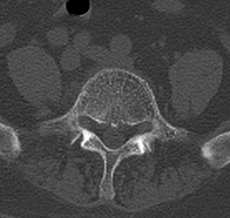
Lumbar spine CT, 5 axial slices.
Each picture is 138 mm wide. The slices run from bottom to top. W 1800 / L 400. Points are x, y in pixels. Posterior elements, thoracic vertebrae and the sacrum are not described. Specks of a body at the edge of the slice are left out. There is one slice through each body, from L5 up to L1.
Image 1, axial: L5 body at (113, 96).
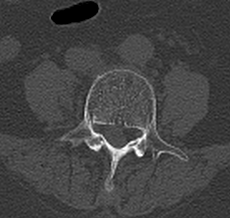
Image 2, axial: L4 body at (118, 95).
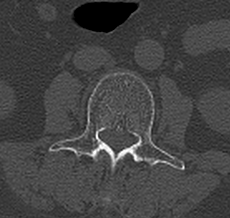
Image 3, axial: L3 body at (122, 100).
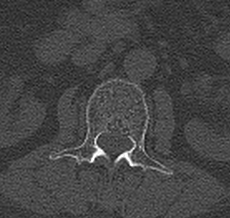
Image 4, axial: L2 body at (116, 103).
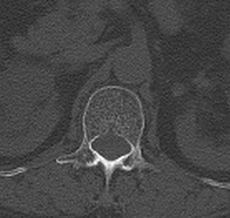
Image 5, axial: L1 body at (115, 109).
The cancellous bone measures about 80 HU at L1, 70 HU at L2, 70 HU at L3, 70 HU at L4 and 120 HU at L5.